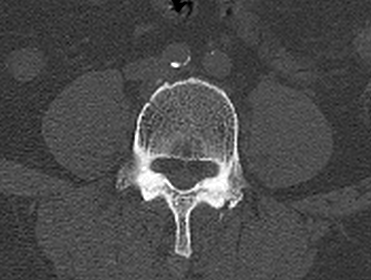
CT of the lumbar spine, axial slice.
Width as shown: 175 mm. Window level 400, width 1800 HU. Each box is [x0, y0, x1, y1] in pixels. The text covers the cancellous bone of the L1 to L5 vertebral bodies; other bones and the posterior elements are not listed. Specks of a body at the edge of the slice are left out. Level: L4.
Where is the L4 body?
Box [137, 82, 235, 165].
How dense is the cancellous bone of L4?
Trabecular attenuation at L4 is about 170 HU.